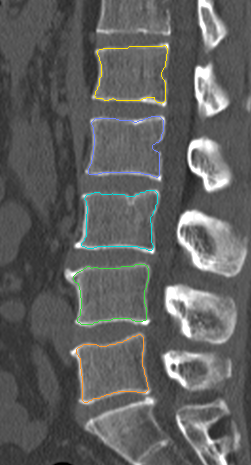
Lumbar CT, sagittal slice, with colored outlines.
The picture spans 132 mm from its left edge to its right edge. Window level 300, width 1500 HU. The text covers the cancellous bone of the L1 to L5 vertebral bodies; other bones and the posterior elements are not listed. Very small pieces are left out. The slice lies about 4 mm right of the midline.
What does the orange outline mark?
The cancellous bone of the body of L5. The cancellous bone of L5 measures about 150 HU.
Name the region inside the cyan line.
The body of L3.
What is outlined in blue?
The cancellous bone of the body of L2.
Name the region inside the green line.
The cancellous bone of the body of L4.
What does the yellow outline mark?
The body of L1. Mean attenuation inside L1: about 140 HU.